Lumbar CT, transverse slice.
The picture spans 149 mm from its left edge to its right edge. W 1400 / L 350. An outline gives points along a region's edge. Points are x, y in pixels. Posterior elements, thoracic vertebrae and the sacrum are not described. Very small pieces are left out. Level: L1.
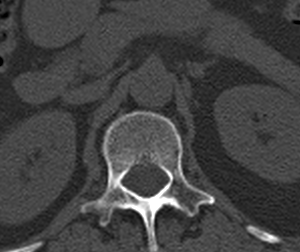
The slice cuts through the L1 vertebral body. It measures about 37 mm across and 32 mm from front to back on this slice.
{"body of L1": "outline (141, 113) (172, 125) (179, 140) (178, 175) (143, 158) (120, 176) (112, 175) (105, 147) (110, 130) (122, 119)"}